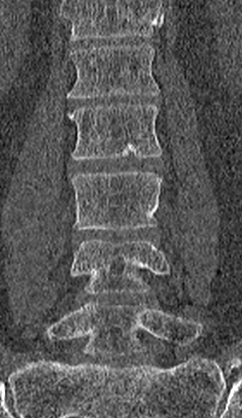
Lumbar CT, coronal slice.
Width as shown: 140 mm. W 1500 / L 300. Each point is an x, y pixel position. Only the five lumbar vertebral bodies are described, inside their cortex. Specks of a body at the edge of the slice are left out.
The L1 body is at (117, 68).
Position of the L2 body: (94, 123).
Position of the L3 body: (140, 191).
Position of the L4 body: (94, 255).
L5 body, in 2 parts: (100, 317); (148, 322).
- The slice shows the L1, L2, L3, L4 and L5 vertebral bodies.
- Trabecular attenuation: 100 HU at L1, 140 HU at L2, 120 HU at L3, 160 HU at L4 and 140 HU at L5.